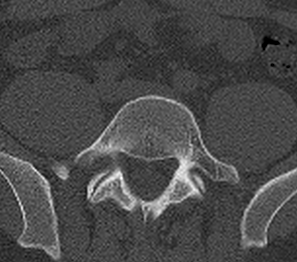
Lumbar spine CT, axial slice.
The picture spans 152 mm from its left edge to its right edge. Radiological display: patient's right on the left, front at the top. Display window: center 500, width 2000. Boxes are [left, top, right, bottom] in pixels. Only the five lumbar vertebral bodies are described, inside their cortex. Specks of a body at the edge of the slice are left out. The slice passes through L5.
- The L5 vertebral body is shown.
- The cancellous bone of L5 covers about 12.1 cm² here.
- Mean attenuation inside L5: about 220 HU.
The body of L5 is at box [98, 98, 203, 162].